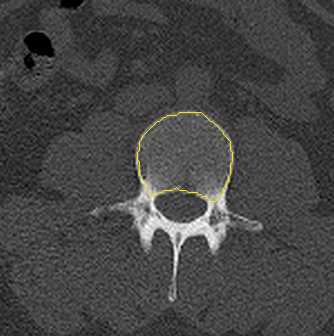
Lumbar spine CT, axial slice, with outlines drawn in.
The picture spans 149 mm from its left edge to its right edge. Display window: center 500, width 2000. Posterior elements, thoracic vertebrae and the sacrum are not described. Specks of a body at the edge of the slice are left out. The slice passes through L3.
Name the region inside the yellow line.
The body of L3.